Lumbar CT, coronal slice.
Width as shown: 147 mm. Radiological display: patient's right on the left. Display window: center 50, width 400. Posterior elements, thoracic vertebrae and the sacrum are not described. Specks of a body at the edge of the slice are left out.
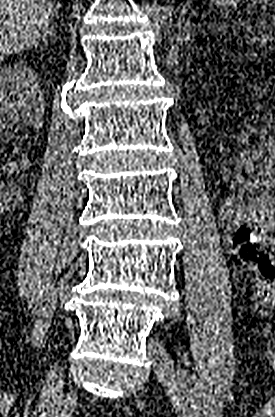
- The slice shows the L1, L2, L3, L4 and L5 vertebral bodies.
- Trabecular attenuation: 60 HU at L1, 70 HU at L2, 70 HU at L3, 100 HU at L4 and 110 HU at L5.
- The coronal angle between L1 and L5 is about 12°.